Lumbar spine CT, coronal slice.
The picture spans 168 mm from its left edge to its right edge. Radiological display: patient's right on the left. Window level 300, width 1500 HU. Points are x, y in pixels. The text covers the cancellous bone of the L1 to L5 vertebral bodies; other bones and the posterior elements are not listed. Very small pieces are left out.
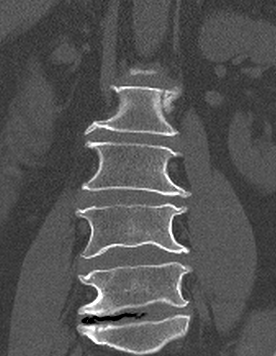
The slice shows the L2, L3, L4 and L5 vertebral bodies. Trabecular attenuation: 130 HU at L2, 120 HU at L3, 140 HU at L4 and 160 HU at L5.
The L2 body is at (140, 113).
Position of the L3 body: (123, 165).
L4 body: (118, 224).
The L5 body is at (122, 286).